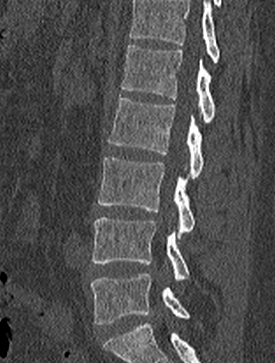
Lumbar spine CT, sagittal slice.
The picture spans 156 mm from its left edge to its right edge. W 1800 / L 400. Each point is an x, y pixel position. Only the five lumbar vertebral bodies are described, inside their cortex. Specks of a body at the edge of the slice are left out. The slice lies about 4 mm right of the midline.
- The slice cuts through L1, L2, L3, L4 and L5.
- Lordosis from the top of L1 to the bottom of L5 measures about 20°.
L1 vertebral body: (154, 70).
L2 vertebral body: (137, 125).
Position of the L3 vertebral body: (126, 183).
L4 vertebral body: (114, 239).
The L5 vertebral body is at (113, 298).